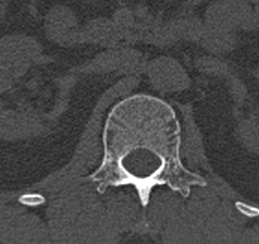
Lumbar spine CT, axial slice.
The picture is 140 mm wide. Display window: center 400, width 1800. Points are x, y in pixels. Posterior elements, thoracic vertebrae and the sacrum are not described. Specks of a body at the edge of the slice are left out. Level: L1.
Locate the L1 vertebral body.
(141, 121).
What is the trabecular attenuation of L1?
The cancellous bone of L1 measures about 190 HU.